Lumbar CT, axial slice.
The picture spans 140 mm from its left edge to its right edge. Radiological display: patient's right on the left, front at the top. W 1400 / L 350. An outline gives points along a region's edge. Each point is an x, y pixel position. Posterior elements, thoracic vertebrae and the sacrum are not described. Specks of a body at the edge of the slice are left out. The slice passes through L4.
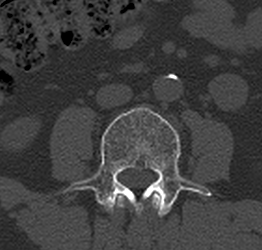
{"L4 body": "outline (136, 110) (154, 113) (176, 135) (175, 175) (164, 175) (140, 159) (113, 175) (103, 173) (104, 136) (115, 121)"}
The slice cuts through the L4 vertebral body. Here it is about 40 mm across and 36 mm from front to back. Trabecular attenuation at L4 is about 120 HU.